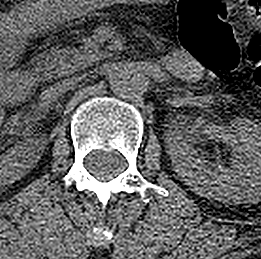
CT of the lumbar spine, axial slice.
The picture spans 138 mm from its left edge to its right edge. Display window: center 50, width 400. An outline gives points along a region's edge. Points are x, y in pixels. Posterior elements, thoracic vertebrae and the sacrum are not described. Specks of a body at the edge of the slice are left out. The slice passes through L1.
Position of the L1 vertebral body: outline 93,99 114,99 138,114 142,134 133,158 117,148 101,146 79,156 73,119 81,107.
Findings: The slice cuts through the L1 vertebral body. Cross-sectional area of the cancellous bone of L1: about 8.2 cm². Trabecular attenuation at L1 is about 110 HU.